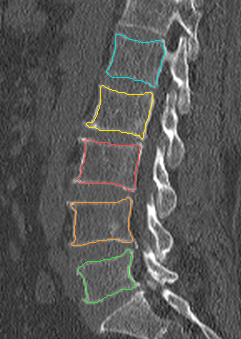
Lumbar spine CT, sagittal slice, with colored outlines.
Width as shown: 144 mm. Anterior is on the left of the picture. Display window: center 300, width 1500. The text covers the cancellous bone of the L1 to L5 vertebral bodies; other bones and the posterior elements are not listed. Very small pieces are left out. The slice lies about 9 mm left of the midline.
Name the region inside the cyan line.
The cancellous bone of the body of L1. Trabecular attenuation at L1 is about 100 HU.
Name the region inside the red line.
The cancellous bone of the body of L3.
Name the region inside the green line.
The body of L5. The cancellous bone of L5 measures about 110 HU.
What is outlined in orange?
The body of L4. The cancellous bone of L4 measures about 100 HU.
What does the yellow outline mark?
The cancellous bone of the body of L2. The cancellous bone of L2 measures about 120 HU.